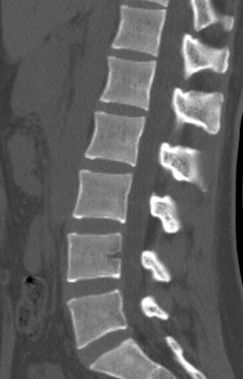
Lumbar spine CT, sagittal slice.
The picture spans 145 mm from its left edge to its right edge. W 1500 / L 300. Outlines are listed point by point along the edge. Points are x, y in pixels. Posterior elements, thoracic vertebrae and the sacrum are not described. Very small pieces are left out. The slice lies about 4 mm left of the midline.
The slice shows the L1, L2, L3, L4 and L5 vertebral bodies. Lordosis from the top of L1 to the bottom of L5 measures about 30°. Heights of L2 within the cortex: about 27 mm anterior, 26 mm central, 28 mm posterior.
{"L1 body": "outline (112, 58) (153, 62) (146, 107) (103, 98) (110, 85)", "L2 body": "outline (98, 112) (108, 116) (144, 119) (138, 136) (134, 163) (89, 154) (98, 132)", "L3 body": "outline (82, 171) (130, 177) (122, 218) (75, 214) (82, 192)", "L4 body": "outline (71, 234) (118, 235) (119, 251) (107, 257) (119, 260) (117, 274) (69, 280)", "L5 body": "outline (117, 292) (119, 297) (119, 308) (117, 309) (121, 311) (124, 326) (108, 328) (83, 346) (79, 346) (80, 337) (77, 334) (75, 317) (69, 302) (89, 295) (106, 295)"}